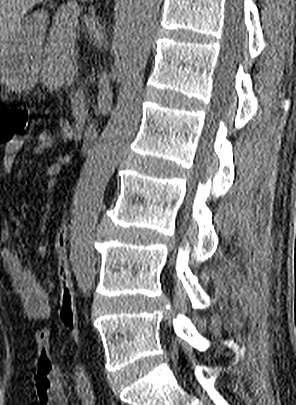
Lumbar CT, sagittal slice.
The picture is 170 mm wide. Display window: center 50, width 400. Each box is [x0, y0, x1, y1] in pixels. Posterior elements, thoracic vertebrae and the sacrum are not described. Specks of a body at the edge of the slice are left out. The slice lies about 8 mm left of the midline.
- The slice cuts through L1, L2, L3, L4 and L5.
Position of the L1 vertebral body: box [151, 41, 216, 98].
The L2 vertebral body is at box [133, 104, 202, 165].
L3 vertebral body: box [114, 171, 184, 232].
The L4 vertebral body is at box [100, 243, 165, 295].
Position of the L5 vertebral body: box [98, 312, 159, 368].